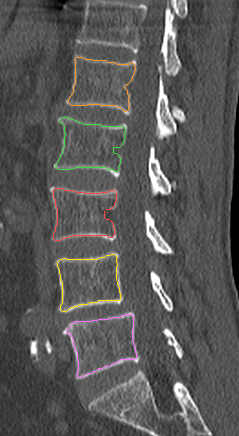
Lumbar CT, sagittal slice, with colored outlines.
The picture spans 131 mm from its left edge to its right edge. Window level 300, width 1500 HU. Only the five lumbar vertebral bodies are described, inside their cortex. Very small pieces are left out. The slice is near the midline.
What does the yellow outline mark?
The cancellous bone of the L4 vertebral body. Trabecular attenuation at L4 is about 110 HU.
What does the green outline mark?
The L2 vertebral body. The cancellous bone of L2 measures about 70 HU.
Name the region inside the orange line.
The cancellous bone of the L1 vertebral body.
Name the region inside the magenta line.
The L5 vertebral body. Trabecular attenuation at L5 is about 100 HU.
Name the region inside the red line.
The L3 vertebral body. Trabecular attenuation at L3 is about 80 HU.